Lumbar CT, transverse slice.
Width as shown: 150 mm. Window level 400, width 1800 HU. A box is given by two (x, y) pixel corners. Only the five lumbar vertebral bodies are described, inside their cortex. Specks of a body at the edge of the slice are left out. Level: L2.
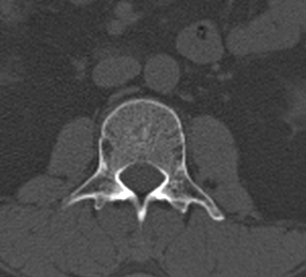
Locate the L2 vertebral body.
Box (101, 102)-(183, 175).
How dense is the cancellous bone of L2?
Mean attenuation inside L2: about 180 HU.